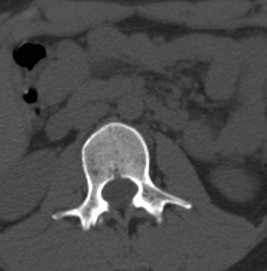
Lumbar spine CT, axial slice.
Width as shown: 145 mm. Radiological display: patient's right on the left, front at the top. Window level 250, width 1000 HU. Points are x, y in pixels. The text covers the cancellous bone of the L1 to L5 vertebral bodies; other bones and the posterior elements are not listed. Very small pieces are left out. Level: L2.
The L2 vertebral body is shown. Here it is about 33 mm across and 34 mm from front to back. Trabecular attenuation at L2 is about 280 HU.
L2 vertebral body: (117, 151).